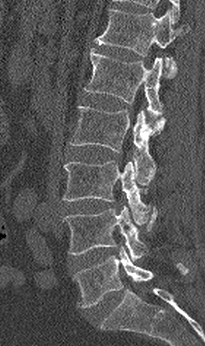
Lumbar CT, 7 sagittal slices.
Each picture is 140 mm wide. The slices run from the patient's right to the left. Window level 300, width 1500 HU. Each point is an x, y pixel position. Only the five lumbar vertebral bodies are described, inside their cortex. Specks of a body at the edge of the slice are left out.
Image 1, 12 mm right of the midline: L1 vertebral body at (116, 77); L2 vertebral body at (102, 128); L3 vertebral body at (85, 180); L4 vertebral body at (87, 230); L5 vertebral body at (96, 281).
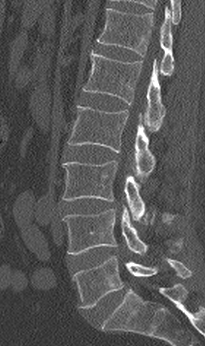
Image 2, 8 mm right of the midline: L1 vertebral body at (115, 77); L2 vertebral body at (93, 126); L3 vertebral body at (83, 180); L4 vertebral body at (86, 231); L5 vertebral body at (93, 283).
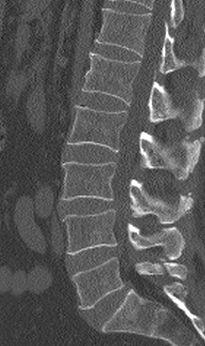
Image 3, 4 mm right of the midline: L1 vertebral body at (114, 77); L2 vertebral body at (92, 126); L3 vertebral body at (82, 180); L4 vertebral body at (85, 231); L5 vertebral body at (93, 284).
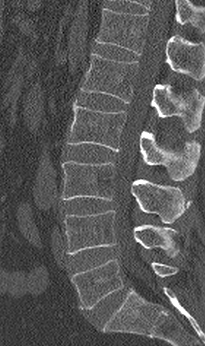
Image 4, near the midline: L1 vertebral body at (108, 76); L2 vertebral body at (98, 127); L3 vertebral body at (80, 180); L4 vertebral body at (83, 231); L5 vertebral body at (94, 284).
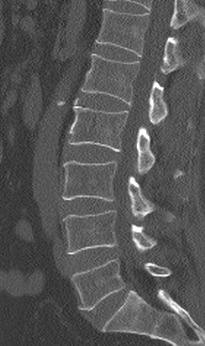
Image 5, 4 mm left of the midline: L1 vertebral body at (106, 76); L2 vertebral body at (95, 127); L3 vertebral body at (82, 180); L4 vertebral body at (84, 231); L5 vertebral body at (93, 285).
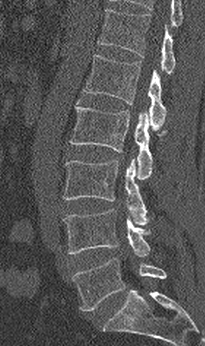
Image 6, 8 mm left of the midline: L1 vertebral body at (117, 79); L2 vertebral body at (94, 127); L3 vertebral body at (85, 180); L4 vertebral body at (85, 231); L5 vertebral body at (94, 284).
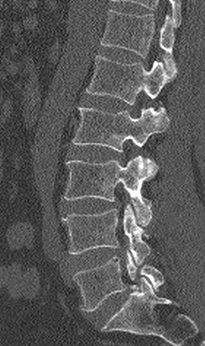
Image 7, 12 mm left of the midline: L1 vertebral body at (112, 78); L2 vertebral body at (106, 129); L3 vertebral body at (86, 180); L4 vertebral body at (86, 231); L5 vertebral body at (96, 284).
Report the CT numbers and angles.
The cancellous bone measures about 110 HU at L1, 100 HU at L2, 100 HU at L3, 100 HU at L4 and 120 HU at L5. Lordosis from the top of L1 to the bottom of L5 measures about 45°. Inside its endplates, L3 is about 25 mm high at the front, 21 mm centrally and 25 mm at the back. Heights of L2 within the cortex: about 26 mm anterior, 21 mm central, 26 mm posterior.